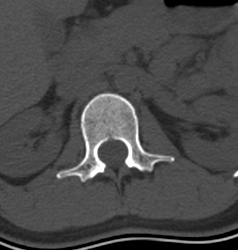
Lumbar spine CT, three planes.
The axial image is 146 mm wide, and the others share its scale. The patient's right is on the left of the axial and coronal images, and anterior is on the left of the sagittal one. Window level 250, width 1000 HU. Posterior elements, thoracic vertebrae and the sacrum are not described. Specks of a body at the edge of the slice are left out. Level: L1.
Image 1, axial: L1, about 280 HU.
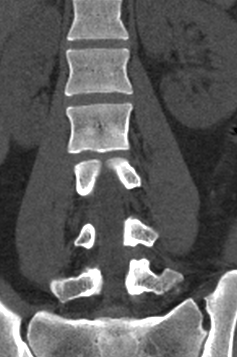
Image 2, coronal: L1, L2 and L3.
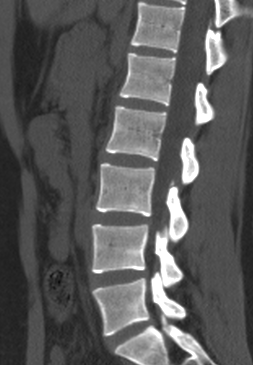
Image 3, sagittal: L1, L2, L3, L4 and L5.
Summary: The cancellous bone measures about 280 HU at L1, 280 HU at L2, 280 HU at L3, 280 HU at L4 and 280 HU at L5. Lordosis from the top of L1 to the bottom of L5 measures about 30°. Inside its endplates, L5 is about 28 mm high at the front, 20 mm centrally and 21 mm at the back. Heights of L4 within the cortex: about 28 mm anterior, 24 mm central, 24 mm posterior.